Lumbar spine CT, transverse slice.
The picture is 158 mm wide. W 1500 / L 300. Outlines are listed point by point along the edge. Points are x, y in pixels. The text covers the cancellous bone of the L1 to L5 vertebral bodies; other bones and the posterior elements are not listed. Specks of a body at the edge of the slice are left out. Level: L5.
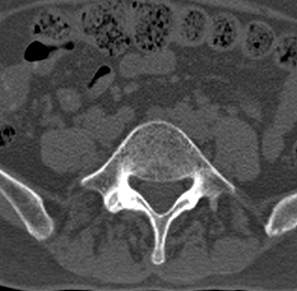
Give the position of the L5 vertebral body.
Outline 150,122 178,128 209,166 170,180 116,172 111,159 137,129.
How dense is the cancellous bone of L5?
Mean attenuation inside L5: about 160 HU.